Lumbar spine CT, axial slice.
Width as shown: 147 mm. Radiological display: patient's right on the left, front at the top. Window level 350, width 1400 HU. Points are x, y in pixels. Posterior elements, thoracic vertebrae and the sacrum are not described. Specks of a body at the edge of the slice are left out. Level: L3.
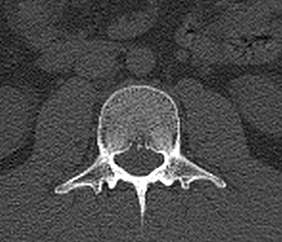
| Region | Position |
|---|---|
| body of L3 | (144, 112) |
The slice cuts through the L3 vertebral body. It measures about 41 mm across and 34 mm from front to back on this slice. The cancellous bone of L3 measures about 260 HU.